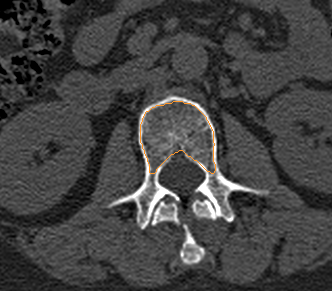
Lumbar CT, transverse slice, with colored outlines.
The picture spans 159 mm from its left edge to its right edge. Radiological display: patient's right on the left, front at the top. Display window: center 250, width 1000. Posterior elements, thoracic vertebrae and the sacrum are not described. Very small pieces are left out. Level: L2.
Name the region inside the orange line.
The cancellous bone of the L2 body.